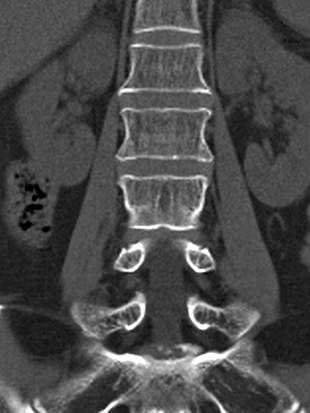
CT of the lumbar spine, coronal slice.
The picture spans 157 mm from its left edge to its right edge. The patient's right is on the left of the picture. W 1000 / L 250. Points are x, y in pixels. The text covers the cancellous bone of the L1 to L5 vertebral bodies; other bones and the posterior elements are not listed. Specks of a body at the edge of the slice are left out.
- Lumbar vertebral bodies on this slice: L1, L2, L3 and L4.
The body of L1 is at (175, 69).
Body of L2: (153, 133).
Position of the body of L3: (142, 192).
The body of L4 appears in 2 pieces: (134, 256); (196, 256).